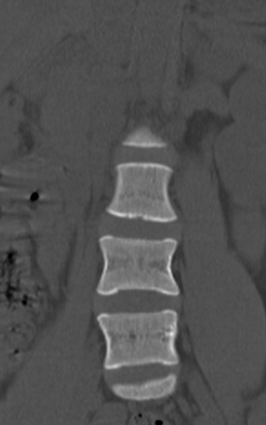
Lumbar spine CT, coronal slice.
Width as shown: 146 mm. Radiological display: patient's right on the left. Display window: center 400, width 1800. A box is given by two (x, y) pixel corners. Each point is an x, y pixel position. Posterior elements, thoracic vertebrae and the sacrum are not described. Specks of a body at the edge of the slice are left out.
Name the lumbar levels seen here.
L2, L3, L4 and L5.
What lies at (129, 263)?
The L4 vertebral body.
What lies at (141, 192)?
The L3 vertebral body.
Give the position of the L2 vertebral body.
Box (129, 136)-(157, 145).
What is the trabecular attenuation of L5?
Mean attenuation inside L5: about 310 HU.